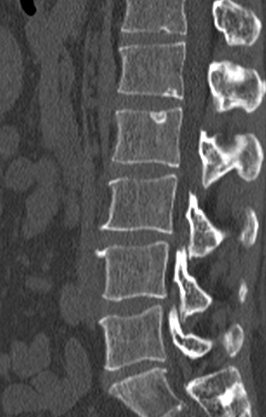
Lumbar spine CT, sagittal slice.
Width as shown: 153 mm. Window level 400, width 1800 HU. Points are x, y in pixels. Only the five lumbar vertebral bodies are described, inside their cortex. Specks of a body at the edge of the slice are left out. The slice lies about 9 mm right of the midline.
{"body of L1": "(155, 69)", "body of L2": "(143, 138)", "body of L3": "(139, 203)", "body of L4": "(131, 270)", "body of L5": "(129, 339)"}
Lumbar vertebral bodies on this slice: L1, L2, L3, L4 and L5. Trabecular attenuation: 150 HU at L1, 160 HU at L2, 140 HU at L3, 160 HU at L4 and 170 HU at L5.